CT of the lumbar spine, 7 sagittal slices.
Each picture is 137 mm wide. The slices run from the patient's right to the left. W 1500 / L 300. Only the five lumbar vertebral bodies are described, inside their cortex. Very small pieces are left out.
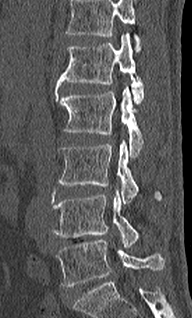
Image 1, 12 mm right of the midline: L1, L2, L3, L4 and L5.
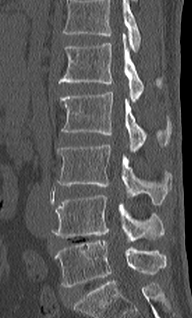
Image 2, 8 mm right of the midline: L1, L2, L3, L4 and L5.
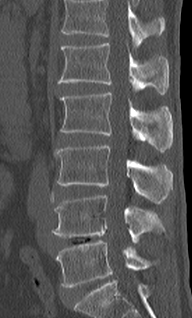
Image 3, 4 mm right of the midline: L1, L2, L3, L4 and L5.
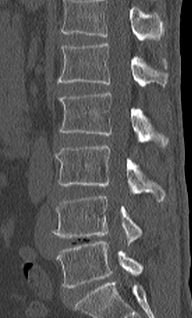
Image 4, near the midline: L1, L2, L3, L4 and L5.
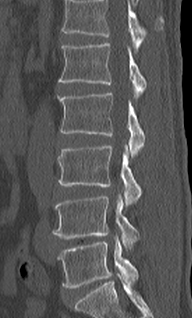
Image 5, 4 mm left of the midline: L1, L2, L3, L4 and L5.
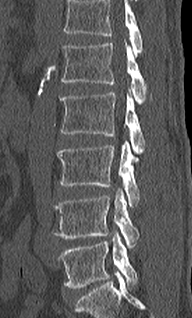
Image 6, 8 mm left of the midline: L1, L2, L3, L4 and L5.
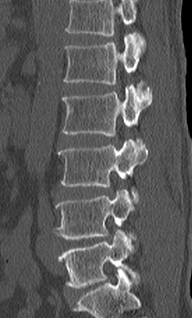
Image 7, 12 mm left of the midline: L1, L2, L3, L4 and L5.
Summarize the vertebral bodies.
The cancellous bone measures about 110 HU at L1, 100 HU at L2, 100 HU at L3, 110 HU at L4 and 120 HU at L5. Lordosis from the top of L1 to the bottom of L5 measures about 15°. Inside its endplates, L5 is about 27 mm high at the front, 23 mm centrally and 25 mm at the back. Heights of L4 within the cortex: about 25 mm anterior, 23 mm central, 26 mm posterior.